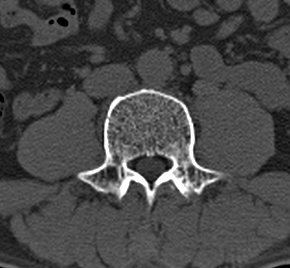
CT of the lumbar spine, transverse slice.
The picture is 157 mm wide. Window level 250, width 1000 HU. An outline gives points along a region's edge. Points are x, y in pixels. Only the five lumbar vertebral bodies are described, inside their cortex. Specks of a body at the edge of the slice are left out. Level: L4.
The slice cuts through the L4 vertebral body. It measures about 46 mm across and 40 mm from front to back on this slice.
Position of the body of L4: outline 142,91 169,97 183,106 191,125 188,163 155,151 139,153 119,166 112,163 106,139 112,109.